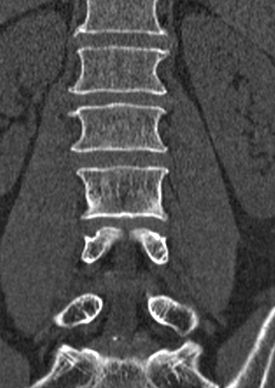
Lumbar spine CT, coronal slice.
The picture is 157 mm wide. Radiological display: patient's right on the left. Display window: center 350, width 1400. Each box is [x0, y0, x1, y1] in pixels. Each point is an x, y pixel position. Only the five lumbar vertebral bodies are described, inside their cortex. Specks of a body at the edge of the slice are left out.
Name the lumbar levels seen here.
L1, L2, L3 and L4.
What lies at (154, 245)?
The L4 body.
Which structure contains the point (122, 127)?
The L2 body.
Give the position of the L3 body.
Box [80, 168, 164, 215].
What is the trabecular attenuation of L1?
Mean attenuation inside L1: about 130 HU.